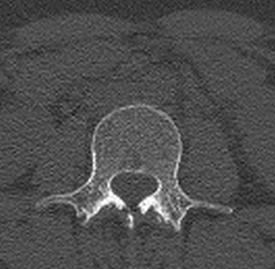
CT of the lumbar spine, transverse slice.
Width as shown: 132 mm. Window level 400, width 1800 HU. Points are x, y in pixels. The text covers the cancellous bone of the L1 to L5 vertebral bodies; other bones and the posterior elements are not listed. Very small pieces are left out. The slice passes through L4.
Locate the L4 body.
(138, 139).
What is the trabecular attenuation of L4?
Trabecular attenuation at L4 is about 150 HU.